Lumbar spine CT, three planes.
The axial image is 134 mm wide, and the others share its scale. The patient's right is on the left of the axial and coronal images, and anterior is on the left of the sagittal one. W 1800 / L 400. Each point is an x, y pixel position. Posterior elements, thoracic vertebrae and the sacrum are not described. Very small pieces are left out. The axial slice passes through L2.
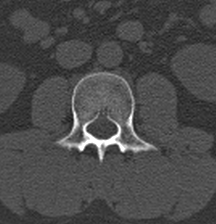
Image 1, axial: L2 vertebral body at (96, 91).
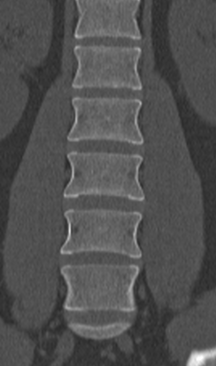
Image 2, coronal: L1 vertebral body at (99, 67); L2 vertebral body at (97, 119); L3 vertebral body at (94, 174); L4 vertebral body at (87, 229); L5 vertebral body at (91, 286).
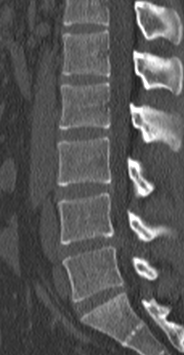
Image 3, sagittal: L1 vertebral body at (84, 53); L2 vertebral body at (81, 110); L3 vertebral body at (81, 161); L4 vertebral body at (80, 216); L5 vertebral body at (90, 271).
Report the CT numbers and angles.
Summary: The cancellous bone measures about 200 HU at L1, 200 HU at L2, 190 HU at L3, 180 HU at L4 and 190 HU at L5. The angle between the upper endplate of L1 and the lower endplate of L5 is about 15°. Heights of L2 within the cortex: about 26 mm anterior, 25 mm central, 27 mm posterior. Heights of L1 within the cortex: about 24 mm anterior, 24 mm central, 28 mm posterior.